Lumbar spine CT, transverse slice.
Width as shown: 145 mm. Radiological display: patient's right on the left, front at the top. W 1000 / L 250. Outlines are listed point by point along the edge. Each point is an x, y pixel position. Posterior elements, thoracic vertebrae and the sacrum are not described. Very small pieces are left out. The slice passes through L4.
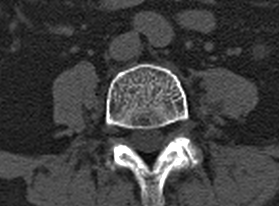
The L4 vertebral body is shown. Here it is about 40 mm across and 31 mm from front to back. Mean attenuation inside L4: about 160 HU.
L4 vertebral body: outline 138,66 154,66 174,76 185,98 185,116 153,127 109,121 114,80.